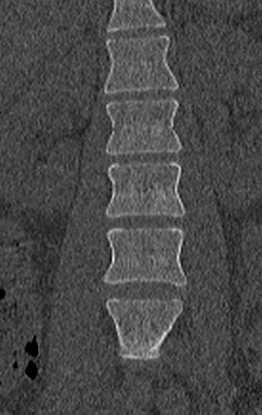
CT of the lumbar spine, coronal slice.
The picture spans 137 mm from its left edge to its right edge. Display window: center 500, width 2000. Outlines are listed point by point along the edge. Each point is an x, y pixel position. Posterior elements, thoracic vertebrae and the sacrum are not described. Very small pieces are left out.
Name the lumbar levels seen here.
L1, L2, L3, L4 and L5.
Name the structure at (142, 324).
The L5 vertebral body.
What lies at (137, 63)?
The L1 vertebral body.
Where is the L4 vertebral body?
Outline 113,230 178,230 181,243 177,249 177,261 185,283 179,286 170,280 158,278 124,278 107,282 106,275 114,263 114,249 110,241.
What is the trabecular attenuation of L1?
The cancellous bone of L1 measures about 220 HU.